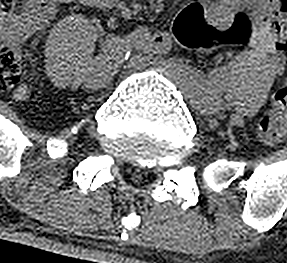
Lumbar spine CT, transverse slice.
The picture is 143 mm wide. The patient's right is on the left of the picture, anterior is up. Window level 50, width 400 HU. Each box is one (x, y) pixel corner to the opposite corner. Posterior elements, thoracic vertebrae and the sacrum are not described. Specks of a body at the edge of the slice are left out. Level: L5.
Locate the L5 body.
Box (99, 76) to (193, 141).
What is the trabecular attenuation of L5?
Mean attenuation inside L5: about 240 HU.